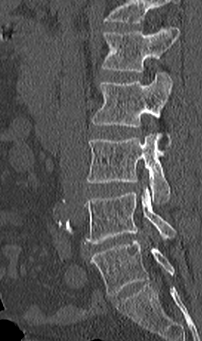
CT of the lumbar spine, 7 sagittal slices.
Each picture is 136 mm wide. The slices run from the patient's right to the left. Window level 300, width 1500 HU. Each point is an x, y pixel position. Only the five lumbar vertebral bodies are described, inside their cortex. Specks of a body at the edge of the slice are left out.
Image 1, 12 mm right of the midline: L1 body at (131, 47); L2 body at (123, 104); L3 body at (112, 161); L4 body at (109, 217); L5 body at (119, 267).
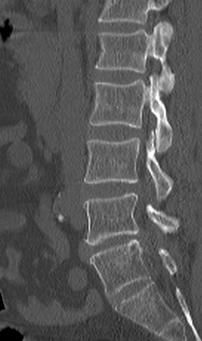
Image 2, 8 mm right of the midline: L1 body at (127, 51); L2 body at (115, 104); L3 body at (108, 160); L4 body at (107, 217); L5 body at (119, 266).
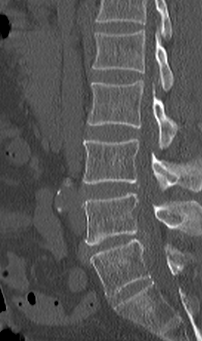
Image 3, 4 mm right of the midline: L1 body at (124, 51); L2 body at (113, 104); L3 body at (106, 161); L4 body at (107, 217); L5 body at (117, 267).
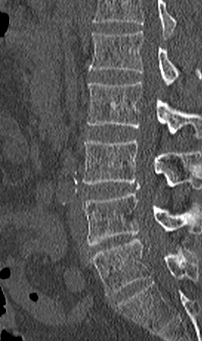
Image 4, near the midline: L1 body at (111, 52); L2 body at (110, 104); L3 body at (104, 162); L4 body at (106, 217); L5 body at (119, 266).
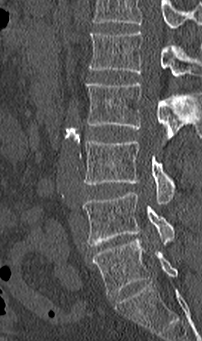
Image 5, 4 mm left of the midline: L1 body at (110, 52); L2 body at (110, 104); L3 body at (106, 162); L4 body at (112, 217); L5 body at (120, 266).
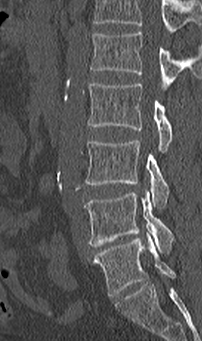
Image 6, 8 mm left of the midline: L1 body at (111, 52); L2 body at (110, 104); L3 body at (109, 162); L4 body at (114, 217); L5 body at (121, 265).
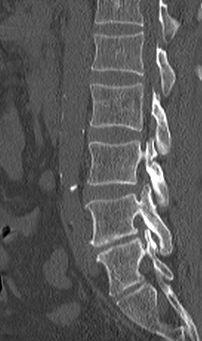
Image 7, 12 mm left of the midline: L1 body at (124, 52); L2 body at (121, 106); L3 body at (111, 163); L4 body at (114, 217); L5 body at (121, 261).
- Trabecular attenuation: 130 HU at L1, 120 HU at L2, 120 HU at L3, 120 HU at L4 and 130 HU at L5.
- The angle between the upper endplate of L1 and the lower endplate of L5 is about 25°.
- Heights of L3 within the cortex: about 27 mm anterior, 24 mm central, 26 mm posterior.
- Inside its endplates, L2 is about 26 mm high at the front, 24 mm centrally and 26 mm at the back.